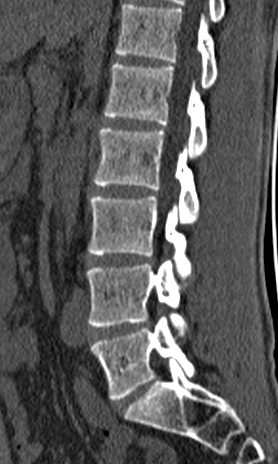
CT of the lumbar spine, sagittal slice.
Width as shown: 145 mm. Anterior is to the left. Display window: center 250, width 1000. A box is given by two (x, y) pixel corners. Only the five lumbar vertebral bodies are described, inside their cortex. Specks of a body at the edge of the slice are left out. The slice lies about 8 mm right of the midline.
Findings: The slice cuts through L1, L2, L3, L4 and L5. The cancellous bone measures about 210 HU at L1, 200 HU at L2, 210 HU at L3, 190 HU at L4 and 220 HU at L5.
Body of L1: box (107, 66)-(170, 122).
Body of L2: box (97, 130)-(161, 187).
The body of L3 is at box (91, 199)-(155, 254).
Position of the body of L4: box (91, 268)-(151, 323).
Body of L5: box (93, 331)-(152, 396).